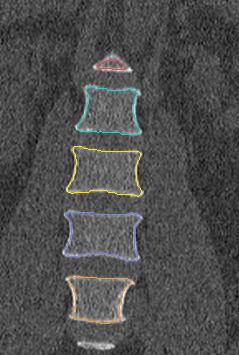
Lumbar spine CT, coronal slice, with regions outlined in color.
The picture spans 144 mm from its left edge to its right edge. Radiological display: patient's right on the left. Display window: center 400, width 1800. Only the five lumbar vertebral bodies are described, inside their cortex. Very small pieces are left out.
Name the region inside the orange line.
The cancellous bone of the L5 vertebral body. Mean attenuation inside L5: about 220 HU.
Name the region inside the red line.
The cancellous bone of the L1 vertebral body.
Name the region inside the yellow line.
The cancellous bone of the L3 vertebral body. Mean attenuation inside L3: about 210 HU.
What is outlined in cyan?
The cancellous bone of the L2 vertebral body.
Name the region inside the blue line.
The cancellous bone of the L4 vertebral body. The cancellous bone of L4 measures about 210 HU.